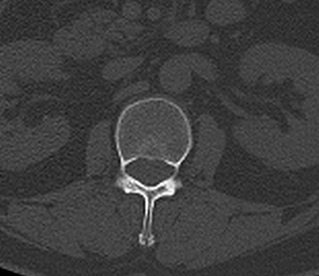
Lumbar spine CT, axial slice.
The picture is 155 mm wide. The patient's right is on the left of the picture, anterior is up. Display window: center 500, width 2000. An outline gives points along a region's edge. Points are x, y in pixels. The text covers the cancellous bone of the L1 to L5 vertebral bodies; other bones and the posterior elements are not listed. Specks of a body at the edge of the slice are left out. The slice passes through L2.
L2 body: outline 149,100 172,104 187,123 190,142 178,163 158,156 124,161 121,156 118,131 125,110.
Findings: The slice cuts through the L2 vertebral body. The cancellous bone of L2 covers about 8.4 cm² here. The cancellous bone of L2 measures about 120 HU.